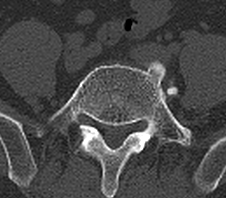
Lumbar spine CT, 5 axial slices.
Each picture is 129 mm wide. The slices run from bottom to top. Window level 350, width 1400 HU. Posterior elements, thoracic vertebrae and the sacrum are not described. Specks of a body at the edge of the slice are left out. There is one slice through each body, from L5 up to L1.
Image 1, axial: L5, about 140 HU.
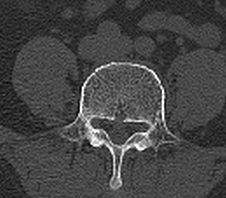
Image 2, axial: L4, about 120 HU.
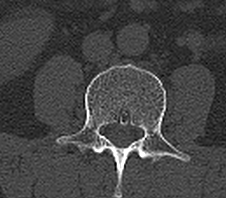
Image 3, axial: L3, about 120 HU.
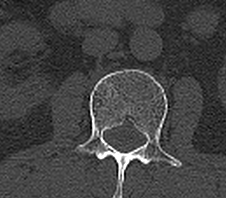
Image 4, axial: L2, about 120 HU.
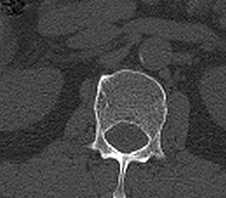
Image 5, axial: L1, about 140 HU.
- The cancellous bone measures about 110 HU at L1, 100 HU at L2, 100 HU at L3, 110 HU at L4 and 120 HU at L5.